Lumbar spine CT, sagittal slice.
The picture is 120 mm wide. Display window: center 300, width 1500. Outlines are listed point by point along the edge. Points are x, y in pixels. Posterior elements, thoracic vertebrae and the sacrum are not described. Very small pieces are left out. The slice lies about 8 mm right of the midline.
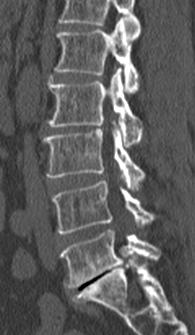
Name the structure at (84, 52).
The L1 body.
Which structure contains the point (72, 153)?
The L3 body.
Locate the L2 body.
Outline (92, 84) (98, 84) (102, 90) (101, 123) (53, 125) (59, 108) (59, 98) (52, 88) (60, 86) (81, 88).
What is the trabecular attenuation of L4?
Trabecular attenuation at L4 is about 120 HU.